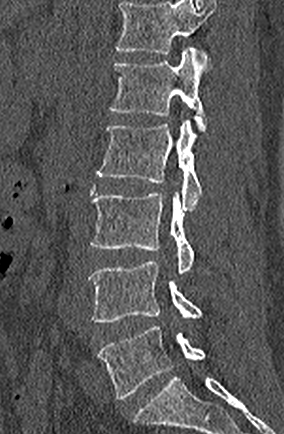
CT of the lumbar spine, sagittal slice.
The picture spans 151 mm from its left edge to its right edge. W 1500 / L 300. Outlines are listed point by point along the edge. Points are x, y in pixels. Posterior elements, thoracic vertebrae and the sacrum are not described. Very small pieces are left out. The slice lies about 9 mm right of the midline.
- The slice cuts through L1, L2, L3, L4 and L5.
- Trabecular attenuation: 150 HU at L1, 150 HU at L2, 160 HU at L3, 150 HU at L4 and 170 HU at L5.
Body of L1: outline 161,64 173,71 165,115 113,109 120,94 118,65.
Position of the body of L2: outline 163,126 168,133 168,147 161,181 136,175 100,173 113,145 113,136 109,128 150,130.
Position of the body of L3: outline 151,196 160,196 155,249 142,245 94,245 101,215 98,198 138,199.
The body of L4 is at outline 150,264 156,268 153,280 156,314 135,311 111,320 94,320 98,308 98,287 92,275 100,271 128,271.
The body of L5 is at outline 151,330 160,332 160,347 170,369 146,377 119,399 111,367 100,351.